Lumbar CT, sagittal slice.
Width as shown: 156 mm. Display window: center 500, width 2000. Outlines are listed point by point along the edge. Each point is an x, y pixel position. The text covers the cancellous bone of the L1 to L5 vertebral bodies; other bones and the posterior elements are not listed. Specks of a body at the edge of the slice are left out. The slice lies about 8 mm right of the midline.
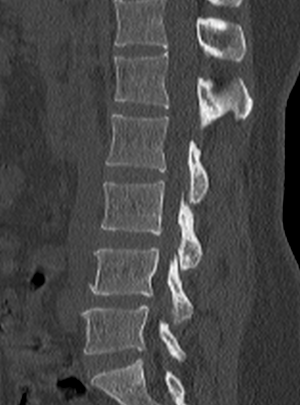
Lumbar vertebral bodies on this slice: L1, L2, L3, L4 and L5. Trabecular attenuation: 190 HU at L1, 180 HU at L2, 200 HU at L3, 190 HU at L4 and 210 HU at L5.
Position of the L1 body: outline 118,57 122,59 158,59 164,57 167,61 162,85 167,104 156,105 118,100 116,97 119,88 116,64.
L2 body: outline 117,116 134,120 165,119 165,132 161,140 163,169 138,165 112,166 108,163 115,142 114,117.
Position of the L3 body: outline 159,183 162,184 159,233 152,230 141,232 103,227 108,207 105,184 149,186.
The L4 body is at outline 98,251 155,251 149,295 141,291 96,293 101,270.
Position of the L5 body: outline 144,308 146,317 140,330 140,349 86,352 90,322 85,314 89,310.